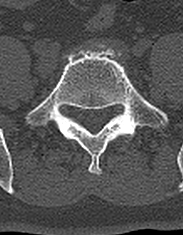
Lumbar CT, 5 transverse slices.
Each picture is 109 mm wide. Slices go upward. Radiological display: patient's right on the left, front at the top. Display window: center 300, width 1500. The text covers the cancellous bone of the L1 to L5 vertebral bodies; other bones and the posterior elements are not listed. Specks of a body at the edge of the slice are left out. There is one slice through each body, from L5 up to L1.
Image 1, axial: L5, about 200 HU.
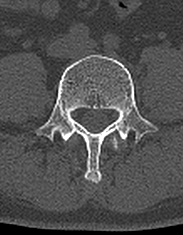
Image 2, axial: L4, about 150 HU.
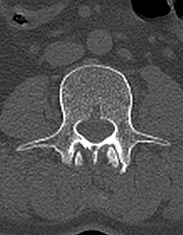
Image 3, axial: L3, about 140 HU.
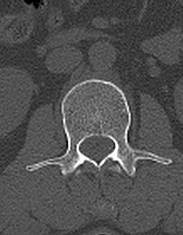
Image 4, axial: L2, about 150 HU.
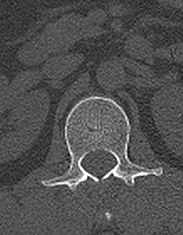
Image 5, axial: L1, about 180 HU.
Trabecular attenuation: 170 HU at L1, 160 HU at L2, 150 HU at L3, 150 HU at L4 and 190 HU at L5.